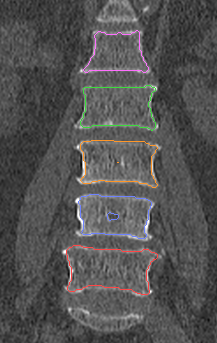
Lumbar CT, coronal slice, with regions outlined in color.
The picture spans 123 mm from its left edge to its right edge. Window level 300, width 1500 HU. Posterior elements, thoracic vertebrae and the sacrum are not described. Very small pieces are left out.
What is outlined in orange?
The L3 vertebral body. The cancellous bone of L3 measures about 140 HU.
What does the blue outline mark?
The cancellous bone of the L4 vertebral body. Trabecular attenuation at L4 is about 190 HU.
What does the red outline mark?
The L5 vertebral body.
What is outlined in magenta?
The cancellous bone of the L1 vertebral body. Mean attenuation inside L1: about 120 HU.
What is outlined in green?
The cancellous bone of the L2 vertebral body. Trabecular attenuation at L2 is about 120 HU.